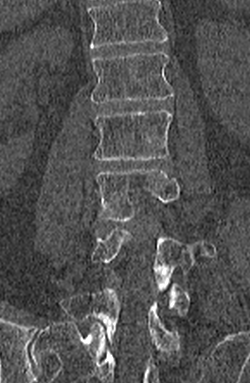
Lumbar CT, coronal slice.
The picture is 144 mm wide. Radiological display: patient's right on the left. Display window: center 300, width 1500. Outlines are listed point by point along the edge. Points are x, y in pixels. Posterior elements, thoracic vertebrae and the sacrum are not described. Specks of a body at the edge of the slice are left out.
- Lumbar vertebral bodies on this slice: L1, L2, L3 and L4.
- Trabecular attenuation: 60 HU at L1, 60 HU at L2 and 100 HU at L3.
The L1 body is at outline 159,53 166,57 162,67 162,77 171,90 170,95 164,98 109,98 95,102 93,95 100,83 100,77 95,69 96,58 138,57.
L2 body: outline 147,112 165,112 168,115 164,134 164,155 105,159 96,156 103,140 102,130 97,123 99,117 141,115, leaving out outline 135,131 141,131 143,133 142,140 133,139 133,133.
The L3 body is at outline 139,171 144,173 157,171 173,182 173,189 169,195 163,197 149,187 131,190 126,195 128,217 108,218 105,216 108,206 103,200 102,187 98,177.
L4 body: outline 115,231 120,231 123,234 119,240 117,251 108,258 104,254 99,254 98,246 100,242 107,240.